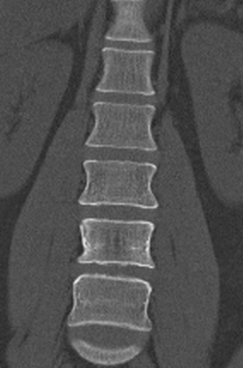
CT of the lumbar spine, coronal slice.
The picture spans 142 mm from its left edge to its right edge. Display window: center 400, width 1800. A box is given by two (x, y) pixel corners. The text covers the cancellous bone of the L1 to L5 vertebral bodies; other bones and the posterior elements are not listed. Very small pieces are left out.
The L1 vertebral body is at box (99, 50)-(151, 92).
The L2 vertebral body is at box (88, 105)-(154, 148).
The L3 vertebral body is at box (81, 164)-(154, 207).
Position of the L4 vertebral body: box (81, 221)-(151, 265).
Position of the L5 vertebral body: box (70, 276)-(150, 328).
- The slice shows the L1, L2, L3, L4 and L5 vertebral bodies.
- Trabecular attenuation: 190 HU at L1, 190 HU at L2, 210 HU at L3, 260 HU at L4 and 200 HU at L5.